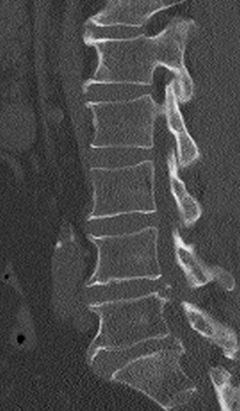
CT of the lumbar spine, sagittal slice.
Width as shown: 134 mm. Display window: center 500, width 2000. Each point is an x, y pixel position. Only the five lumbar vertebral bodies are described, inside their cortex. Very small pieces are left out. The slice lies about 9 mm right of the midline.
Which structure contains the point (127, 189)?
The L3 body.
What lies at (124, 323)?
The L5 body.
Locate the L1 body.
(125, 62).
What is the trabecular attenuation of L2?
Trabecular attenuation at L2 is about 100 HU.